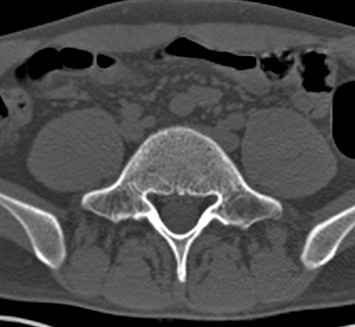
CT of the lumbar spine, transverse slice.
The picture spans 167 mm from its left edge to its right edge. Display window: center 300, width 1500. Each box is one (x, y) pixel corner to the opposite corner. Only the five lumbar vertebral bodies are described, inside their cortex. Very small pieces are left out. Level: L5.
The slice cuts through the L5 vertebral body. Here it is about 49 mm across and 30 mm from front to back. The cancellous bone of L5 measures about 210 HU.
{"L5 vertebral body": "box (129, 129) to (233, 193)"}